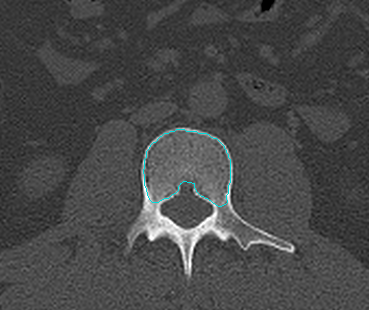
CT of the lumbar spine, axial slice, with colored outlines.
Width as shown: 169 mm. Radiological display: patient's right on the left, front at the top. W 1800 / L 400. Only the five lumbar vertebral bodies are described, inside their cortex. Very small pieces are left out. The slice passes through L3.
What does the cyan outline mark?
The cancellous bone of the L3 body.